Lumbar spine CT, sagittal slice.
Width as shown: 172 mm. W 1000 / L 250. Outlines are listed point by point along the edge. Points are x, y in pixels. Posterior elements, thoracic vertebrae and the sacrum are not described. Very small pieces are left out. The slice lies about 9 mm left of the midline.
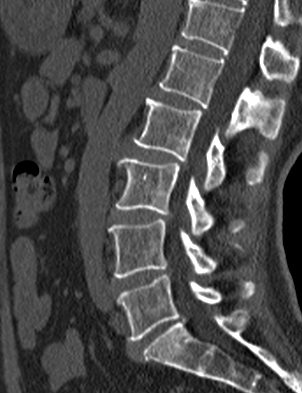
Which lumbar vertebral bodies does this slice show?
L1, L2, L3, L4 and L5.
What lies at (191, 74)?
The L1 vertebral body.
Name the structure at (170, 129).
The L2 vertebral body.
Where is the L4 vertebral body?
Outline (160, 220) (164, 223) (161, 252) (166, 265) (142, 267) (118, 277) (118, 250) (117, 237) (112, 229) (148, 227).
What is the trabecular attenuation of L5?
Trabecular attenuation at L5 is about 130 HU.